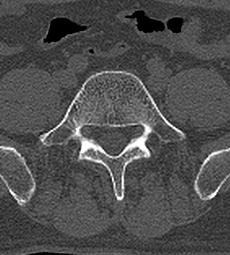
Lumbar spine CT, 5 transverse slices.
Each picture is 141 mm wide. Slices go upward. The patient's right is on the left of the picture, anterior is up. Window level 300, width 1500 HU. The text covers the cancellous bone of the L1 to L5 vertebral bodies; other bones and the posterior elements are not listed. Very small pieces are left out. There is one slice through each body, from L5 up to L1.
Image 1, axial: L5, about 110 HU.
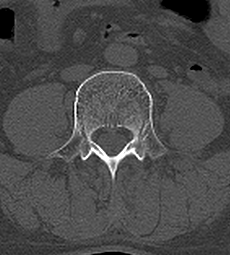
Image 2, axial: L4, about 100 HU.
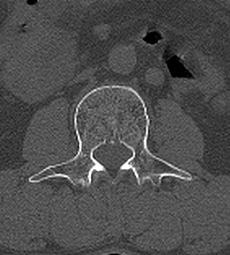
Image 3, axial: L3, about 90 HU.
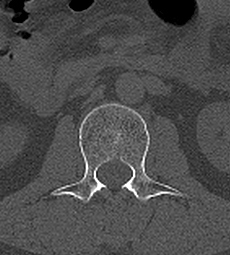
Image 4, axial: L2, about 110 HU.
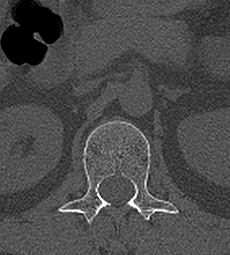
Image 5, axial: L1, about 110 HU.
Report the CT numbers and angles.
Summary: Trabecular attenuation: 120 HU at L1, 130 HU at L2, 120 HU at L3, 120 HU at L4 and 130 HU at L5.